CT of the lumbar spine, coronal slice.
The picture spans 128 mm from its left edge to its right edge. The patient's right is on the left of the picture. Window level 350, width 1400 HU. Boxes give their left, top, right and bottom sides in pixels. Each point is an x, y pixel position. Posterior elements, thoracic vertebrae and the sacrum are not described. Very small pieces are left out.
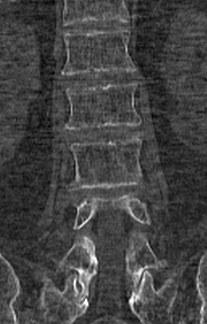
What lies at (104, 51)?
The L1 body.
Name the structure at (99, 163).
The L3 body.
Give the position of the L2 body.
Box left=69, top=85, right=139, bottom=127.
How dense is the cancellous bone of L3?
Mean attenuation inside L3: about 20 HU.